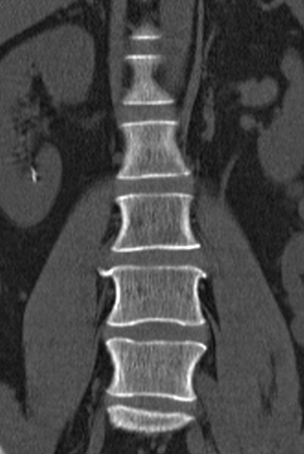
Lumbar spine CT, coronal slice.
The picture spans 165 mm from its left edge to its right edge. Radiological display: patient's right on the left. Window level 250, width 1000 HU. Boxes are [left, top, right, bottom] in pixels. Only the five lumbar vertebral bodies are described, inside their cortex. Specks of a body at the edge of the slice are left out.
Lumbar vertebral bodies on this slice: L1, L2, L3, L4 and L5.
{"body of L1": "box [129, 89, 163, 103]; box [136, 56, 149, 63]", "body of L2": "box [123, 121, 186, 178]", "body of L3": "box [115, 195, 195, 250]", "body of L4": "box [110, 266, 201, 324]", "body of L5": "box [109, 339, 203, 399]"}